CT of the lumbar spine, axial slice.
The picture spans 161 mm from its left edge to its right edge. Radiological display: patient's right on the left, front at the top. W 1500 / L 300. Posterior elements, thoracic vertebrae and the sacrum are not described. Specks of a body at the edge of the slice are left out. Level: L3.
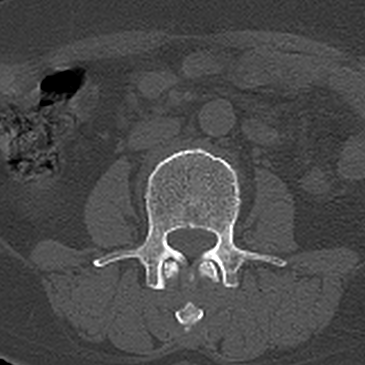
Findings: The L3 vertebral body is shown. Here it is about 39 mm across and 37 mm from front to back. Trabecular attenuation at L3 is about 170 HU.